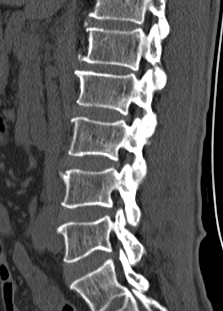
Lumbar spine CT, 5 sagittal slices.
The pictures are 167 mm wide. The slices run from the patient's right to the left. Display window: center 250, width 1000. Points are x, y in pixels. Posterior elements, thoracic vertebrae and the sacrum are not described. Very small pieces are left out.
Image 1, 12 mm right of the midline: L1 vertebral body at (118, 47); L2 vertebral body at (114, 92); L3 vertebral body at (91, 137); L4 vertebral body at (84, 188); L5 vertebral body at (81, 238).
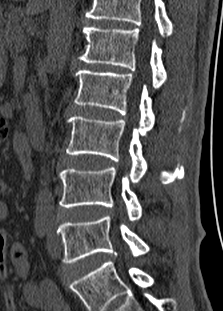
Image 2, 6 mm right of the midline: L1 vertebral body at (105, 45); L2 vertebral body at (108, 91); L3 vertebral body at (89, 136); L4 vertebral body at (81, 187); L5 vertebral body at (80, 239).
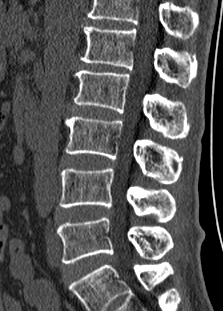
Image 3, near the midline: L1 vertebral body at (110, 47); L2 vertebral body at (101, 89); L3 vertebral body at (91, 136); L4 vertebral body at (79, 187); L5 vertebral body at (80, 239).
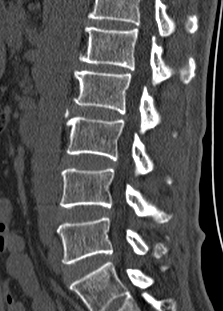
Image 4, 6 mm left of the midline: L1 vertebral body at (113, 47); L2 vertebral body at (107, 91); L3 vertebral body at (91, 136); L4 vertebral body at (81, 187); L5 vertebral body at (80, 239).
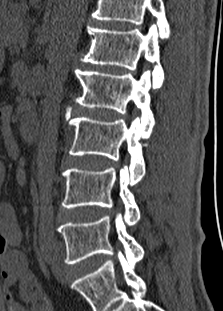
Image 5, 12 mm left of the midline: L1 vertebral body at (122, 48); L2 vertebral body at (102, 91); L3 vertebral body at (92, 136); L4 vertebral body at (84, 187); L5 vertebral body at (82, 239).
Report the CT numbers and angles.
- Trabecular attenuation: 130 HU at L1, 140 HU at L2, 130 HU at L3, 120 HU at L4 and 120 HU at L5.
- Lordosis from the top of L1 to the bottom of L5 measures about 25°.
- Inside its endplates, L3 is about 26 mm high at the front, 22 mm centrally and 26 mm at the back.
- Heights of L2 within the cortex: about 24 mm anterior, 22 mm central, 26 mm posterior.